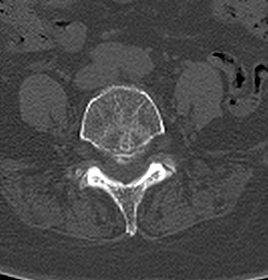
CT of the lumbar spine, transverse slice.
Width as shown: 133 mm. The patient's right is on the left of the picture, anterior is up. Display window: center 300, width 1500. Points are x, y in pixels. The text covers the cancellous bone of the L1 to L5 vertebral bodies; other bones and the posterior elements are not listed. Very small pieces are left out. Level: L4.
The slice cuts through the L4 vertebral body. It measures about 39 mm across and 31 mm from front to back on this slice. Mean attenuation inside L4: about 150 HU.
The L4 body is at (120, 117).